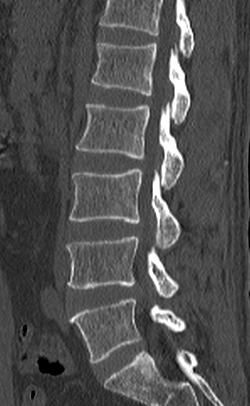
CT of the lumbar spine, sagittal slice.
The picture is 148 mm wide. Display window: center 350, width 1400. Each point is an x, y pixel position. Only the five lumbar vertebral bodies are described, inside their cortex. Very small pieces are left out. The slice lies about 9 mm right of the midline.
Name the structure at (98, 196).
The L3 vertebral body.
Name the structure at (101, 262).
The L4 vertebral body.
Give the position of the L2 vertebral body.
(116, 130).
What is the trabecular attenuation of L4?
Mean attenuation inside L4: about 130 HU.